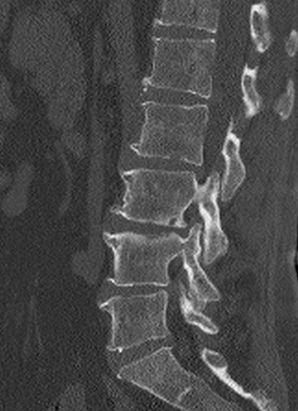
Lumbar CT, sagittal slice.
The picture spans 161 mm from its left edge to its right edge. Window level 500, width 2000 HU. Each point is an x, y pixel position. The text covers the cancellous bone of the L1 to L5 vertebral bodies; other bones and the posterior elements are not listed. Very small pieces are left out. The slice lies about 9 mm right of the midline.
The body of L1 is at (181, 64).
Body of L2: (170, 130).
The body of L3 is at (154, 196).
Position of the body of L4: (139, 262).
Body of L5: (138, 318).
Lumbar vertebral bodies on this slice: L1, L2, L3, L4 and L5. The cancellous bone measures about 150 HU at L1, 150 HU at L2, 150 HU at L3, 170 HU at L4 and 160 HU at L5.